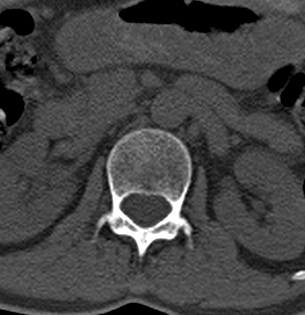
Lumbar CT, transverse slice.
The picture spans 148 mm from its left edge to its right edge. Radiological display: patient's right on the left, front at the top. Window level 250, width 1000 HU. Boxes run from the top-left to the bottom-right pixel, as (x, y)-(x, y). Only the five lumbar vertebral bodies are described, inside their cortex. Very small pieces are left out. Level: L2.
- The L2 vertebral body is shown.
- Cross-sectional area of the cancellous bone of L2: about 10.1 cm².
L2 body: box (109, 131)-(189, 202).